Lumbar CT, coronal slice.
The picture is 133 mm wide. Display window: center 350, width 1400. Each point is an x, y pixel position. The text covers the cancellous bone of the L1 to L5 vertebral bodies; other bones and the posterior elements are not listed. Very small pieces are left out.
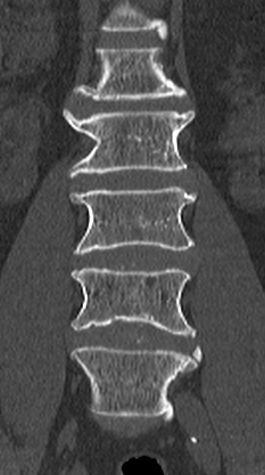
The slice cuts through L1, L2, L3, L4 and L5. Trabecular attenuation: 150 HU at L1, 170 HU at L2, 150 HU at L3, 140 HU at L4 and 150 HU at L5.
Position of the L1 body: (131, 74).
L2 body: (125, 141).
The L3 body is at (131, 217).
Position of the L4 body: (109, 294).
The L5 body is at (126, 382).